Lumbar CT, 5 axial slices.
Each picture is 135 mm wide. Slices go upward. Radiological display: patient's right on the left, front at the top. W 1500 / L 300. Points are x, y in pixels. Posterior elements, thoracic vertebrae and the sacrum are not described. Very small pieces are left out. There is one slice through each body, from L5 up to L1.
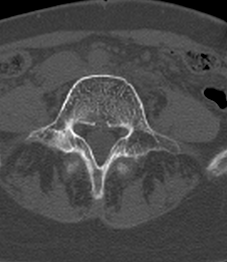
Image 1, axial: L5 body at (115, 97).
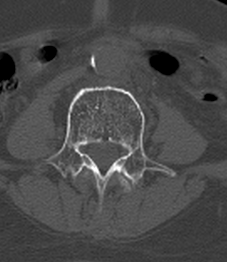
Image 2, axial: L4 body at (120, 115).
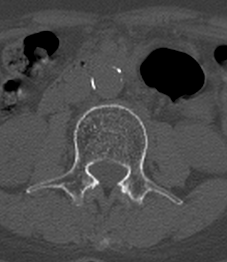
Image 3, axial: L3 body at (113, 133).
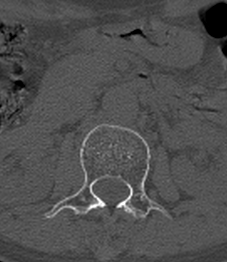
Image 4, axial: L2 body at (113, 151).
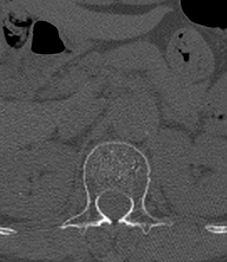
Image 5, axial: L1 body at (115, 166).
Trabecular attenuation: 80 HU at L1, 70 HU at L2, 60 HU at L3, 60 HU at L4 and 80 HU at L5.